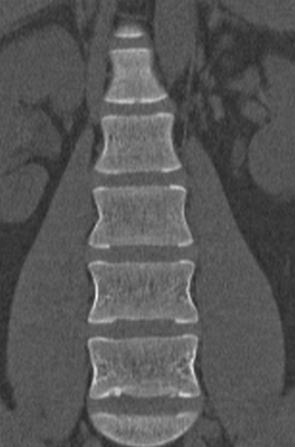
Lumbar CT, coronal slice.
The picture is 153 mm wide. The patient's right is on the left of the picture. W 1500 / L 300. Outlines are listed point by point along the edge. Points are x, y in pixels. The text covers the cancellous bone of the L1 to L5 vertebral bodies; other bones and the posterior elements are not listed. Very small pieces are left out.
Findings: The slice shows the L1, L2, L3, L4 and L5 vertebral bodies. Trabecular attenuation: 270 HU at L1, 210 HU at L2, 170 HU at L3, 180 HU at L4 and 170 HU at L5.
Position of the L1 vertebral body: outline (119, 51) (141, 51) (146, 53) (143, 58) (145, 60) (148, 60) (145, 65) (145, 70) (153, 86) (160, 92) (161, 98) (120, 98) (112, 100) (108, 97) (116, 87) (120, 78) (120, 60) (116, 56).
L2 vertebral body: outline (149, 117) (168, 118) (170, 152) (178, 166) (175, 169) (100, 170) (98, 164) (108, 146) (104, 121) (109, 118).
The L3 vertebral body is at outline (124, 188) (183, 190) (182, 219) (190, 241) (103, 242) (105, 246) (94, 246) (99, 222) (96, 192).
Position of the L4 vertebral body: outline (185, 261) (192, 264) (186, 285) (196, 317) (191, 323) (179, 319) (92, 321) (97, 297) (94, 263) (179, 265).
Position of the L5 vertebral body: outline (186, 336) (196, 338) (190, 364) (195, 396) (173, 387) (159, 393) (116, 387) (94, 396) (93, 340) (179, 340).